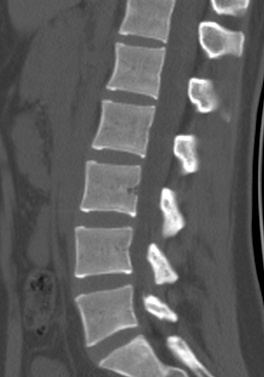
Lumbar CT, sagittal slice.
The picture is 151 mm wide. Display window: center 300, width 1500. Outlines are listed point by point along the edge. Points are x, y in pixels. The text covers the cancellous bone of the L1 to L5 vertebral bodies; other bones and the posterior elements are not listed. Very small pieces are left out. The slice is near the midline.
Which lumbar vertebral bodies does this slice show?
L1, L2, L3, L4 and L5.
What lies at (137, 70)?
The L1 vertebral body.
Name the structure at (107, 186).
The L3 vertebral body.
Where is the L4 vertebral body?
Outline (79, 228) (131, 230) (127, 246) (120, 250) (127, 253) (129, 269) (78, 275).
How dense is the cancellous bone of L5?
Trabecular attenuation at L5 is about 290 HU.
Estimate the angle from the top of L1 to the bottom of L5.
Lordosis from the top of L1 to the bottom of L5 measures about 30°.